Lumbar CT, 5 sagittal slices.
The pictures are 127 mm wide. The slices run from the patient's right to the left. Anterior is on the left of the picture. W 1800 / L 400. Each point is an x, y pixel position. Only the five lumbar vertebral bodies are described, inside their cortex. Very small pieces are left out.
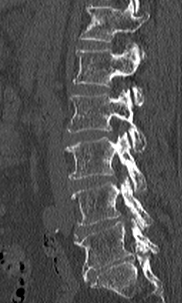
Image 1, 12 mm right of the midline: L1 body at (98, 66); L2 body at (92, 112); L3 body at (93, 157); L4 body at (97, 202); L5 body at (105, 249).
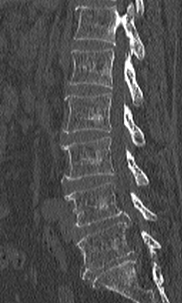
Image 2, 6 mm right of the midline: L1 body at (90, 68); L2 body at (87, 113); L3 body at (89, 159); L4 body at (95, 203); L5 body at (104, 248).
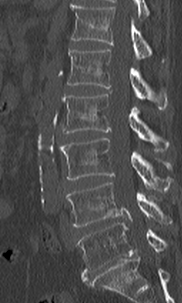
Image 3, near the midline: L1 body at (86, 66); L2 body at (81, 117); L3 body at (82, 158); L4 body at (87, 203); L5 body at (102, 248).
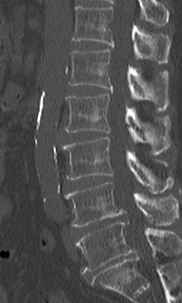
Image 4, 6 mm left of the midline: L1 body at (88, 67); L2 body at (86, 113); L3 body at (88, 159); L4 body at (93, 203); L5 body at (101, 246).
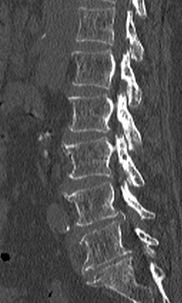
Image 5, 12 mm left of the midline: L1 body at (95, 68); L2 body at (90, 113); L3 body at (90, 159); L4 body at (93, 202); L5 body at (104, 244).
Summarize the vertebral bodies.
The cancellous bone measures about 110 HU at L1, 120 HU at L2, 100 HU at L3, 100 HU at L4 and 80 HU at L5. Lordosis from the top of L1 to the bottom of L5 measures about 20°. Heights of L4 within the cortex: about 26 mm anterior, 21 mm central, 23 mm posterior. Inside its endplates, L5 is about 26 mm high at the front, 24 mm centrally and 26 mm at the back.